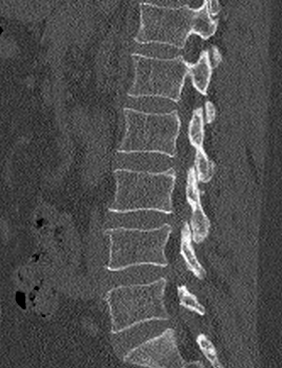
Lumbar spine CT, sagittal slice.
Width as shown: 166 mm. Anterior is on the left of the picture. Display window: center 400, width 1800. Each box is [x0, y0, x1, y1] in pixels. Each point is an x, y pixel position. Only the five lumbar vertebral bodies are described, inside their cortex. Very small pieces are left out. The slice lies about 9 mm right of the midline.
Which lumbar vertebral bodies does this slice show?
L1, L2, L3, L4 and L5.
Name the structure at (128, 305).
The L5 vertebral body.
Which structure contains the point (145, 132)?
The L2 vertebral body.
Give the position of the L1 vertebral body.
Box [130, 55, 186, 100].
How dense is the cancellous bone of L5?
Trabecular attenuation at L5 is about 130 HU.